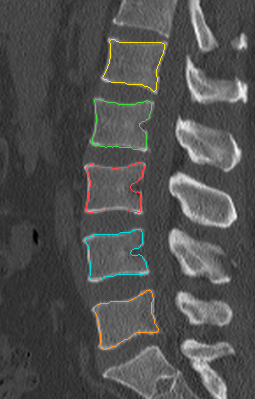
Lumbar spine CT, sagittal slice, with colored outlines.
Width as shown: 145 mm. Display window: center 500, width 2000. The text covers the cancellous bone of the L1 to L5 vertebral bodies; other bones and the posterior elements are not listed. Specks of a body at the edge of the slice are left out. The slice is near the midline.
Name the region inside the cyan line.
The cancellous bone of the body of L4.
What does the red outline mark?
The cancellous bone of the body of L3. Trabecular attenuation at L3 is about 240 HU.
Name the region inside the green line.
The body of L2.
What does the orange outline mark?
The body of L5. Trabecular attenuation at L5 is about 240 HU.
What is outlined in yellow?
The cancellous bone of the body of L1. The cancellous bone of L1 measures about 240 HU.